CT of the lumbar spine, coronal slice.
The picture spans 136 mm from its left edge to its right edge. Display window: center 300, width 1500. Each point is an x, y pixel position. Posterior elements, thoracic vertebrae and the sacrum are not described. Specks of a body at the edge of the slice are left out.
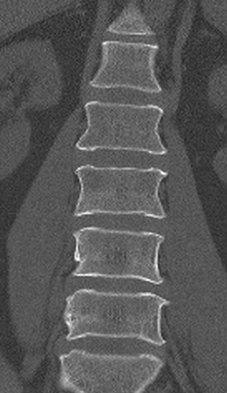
Findings: Lumbar vertebral bodies on this slice: L1, L2, L3, L4 and L5.
Position of the L1 body: (129, 65).
The L2 body is at (111, 125).
The L3 body is at (116, 190).
The L4 body is at (112, 253).
L5 body: (88, 313).